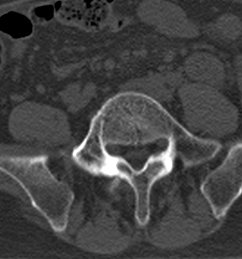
Lumbar spine CT, three planes.
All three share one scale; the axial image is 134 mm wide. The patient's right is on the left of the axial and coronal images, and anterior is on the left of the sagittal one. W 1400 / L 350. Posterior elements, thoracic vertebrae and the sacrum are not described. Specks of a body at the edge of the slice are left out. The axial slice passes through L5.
Image 1, axial: L5, about 140 HU.
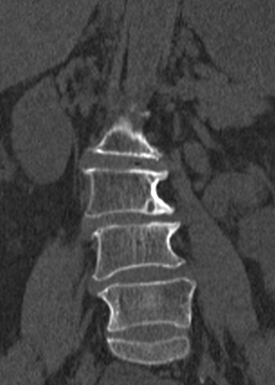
Image 2, coronal: L2, L3, L4 and L5.
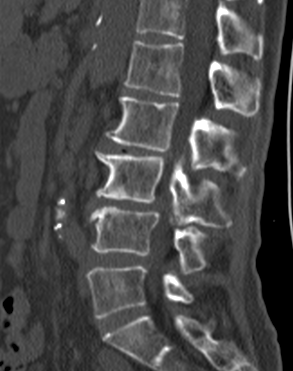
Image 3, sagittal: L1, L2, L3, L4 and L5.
Trabecular attenuation: 110 HU at L1, 110 HU at L2, 100 HU at L3, 120 HU at L4 and 120 HU at L5. Lordosis from the top of L1 to the bottom of L5 measures about 20°. The coronal angle between L2 and L4 is about 13°. Heights of L2 within the cortex: about 23 mm anterior, 16 mm central, 26 mm posterior. Heights of L3 within the cortex: about 24 mm anterior, 20 mm central, 24 mm posterior.